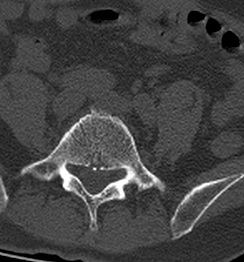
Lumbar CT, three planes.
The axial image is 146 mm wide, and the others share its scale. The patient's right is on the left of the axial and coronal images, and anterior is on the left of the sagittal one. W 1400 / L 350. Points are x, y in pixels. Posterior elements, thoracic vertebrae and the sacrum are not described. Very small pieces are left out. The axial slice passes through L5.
Image 1, axial: L5 body at (98, 140).
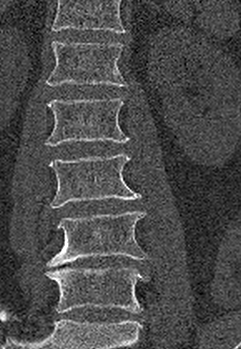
Image 2, coronal: L1 body at (77, 62); L2 body at (79, 120); L3 body at (81, 179); L4 body at (104, 234); L5 body at (106, 287).
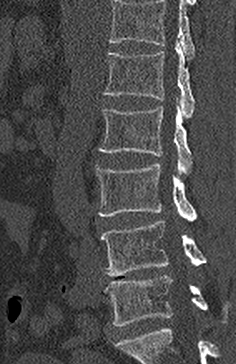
Image 3, sagittal: L1 body at (131, 74); L2 body at (126, 131); L3 body at (135, 190); L4 body at (140, 247); L5 body at (133, 300).
Summary: The cancellous bone measures about 120 HU at L1, 110 HU at L2, 110 HU at L3, 110 HU at L4 and 150 HU at L5. The angle between the upper endplate of L1 and the lower endplate of L5 is about 10°. Heights of L3 within the cortex: about 27 mm anterior, 22 mm central, 26 mm posterior. Inside its endplates, L5 is about 26 mm high at the front, 20 mm centrally and 23 mm at the back.